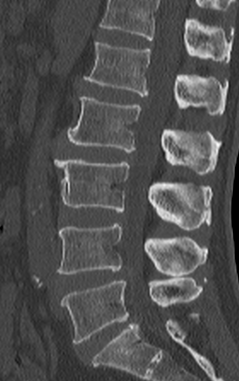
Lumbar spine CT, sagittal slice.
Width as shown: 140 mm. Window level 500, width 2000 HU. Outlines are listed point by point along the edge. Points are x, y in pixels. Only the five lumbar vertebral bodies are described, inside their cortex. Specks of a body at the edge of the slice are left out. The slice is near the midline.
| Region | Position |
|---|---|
| L1 vertebral body | outline (99, 44) (114, 49) (148, 51) (147, 65) (143, 71) (144, 94) (127, 87) (111, 87) (90, 80) (97, 65) |
| L2 vertebral body | outline (85, 98) (114, 107) (138, 108) (134, 123) (126, 128) (131, 134) (132, 150) (108, 145) (83, 145) (71, 139) (70, 131) (80, 126) |
| L3 vertebral body | outline (66, 162) (98, 166) (126, 165) (124, 181) (111, 185) (112, 189) (122, 193) (123, 209) (68, 205) (66, 197) (69, 192) (69, 181) |
| L4 vertebral body | outline (114, 227) (119, 228) (119, 237) (110, 248) (119, 258) (118, 268) (107, 266) (80, 269) (71, 273) (61, 272) (65, 251) (61, 230) (107, 230) |
| L5 vertebral body | outline (118, 281) (124, 282) (121, 300) (126, 317) (101, 326) (76, 342) (75, 321) (65, 299) (72, 293) (98, 290) |
The slice cuts through L1, L2, L3, L4 and L5. The cancellous bone measures about 190 HU at L1, 160 HU at L2, 160 HU at L3, 200 HU at L4 and 170 HU at L5.